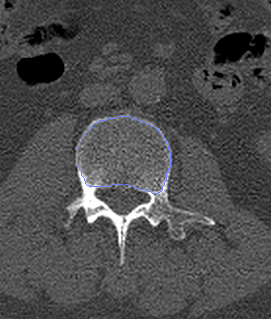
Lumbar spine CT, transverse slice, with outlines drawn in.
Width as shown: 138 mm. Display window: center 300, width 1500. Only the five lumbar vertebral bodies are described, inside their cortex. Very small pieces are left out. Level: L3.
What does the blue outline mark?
The cancellous bone of the L3 vertebral body. Trabecular attenuation at L3 is about 140 HU.